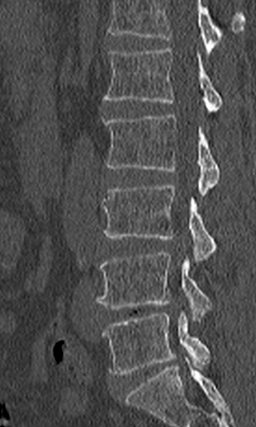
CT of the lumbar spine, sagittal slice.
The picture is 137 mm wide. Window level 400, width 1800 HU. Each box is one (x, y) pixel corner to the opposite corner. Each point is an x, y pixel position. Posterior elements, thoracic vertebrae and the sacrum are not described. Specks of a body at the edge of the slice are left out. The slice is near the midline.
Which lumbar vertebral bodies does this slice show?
L1, L2, L3, L4 and L5.
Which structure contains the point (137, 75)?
The body of L1.
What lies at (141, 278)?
The body of L4.
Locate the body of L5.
Box (106, 314) to (171, 374).
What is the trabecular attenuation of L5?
The cancellous bone of L5 measures about 110 HU.